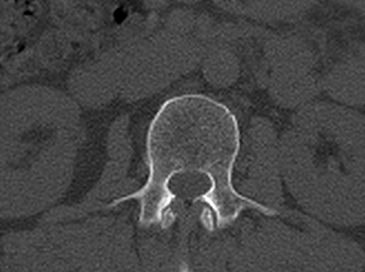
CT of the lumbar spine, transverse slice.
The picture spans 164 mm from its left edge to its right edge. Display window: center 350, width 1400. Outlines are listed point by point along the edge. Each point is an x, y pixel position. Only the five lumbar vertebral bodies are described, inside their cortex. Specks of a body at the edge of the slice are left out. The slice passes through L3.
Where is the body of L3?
Outline (182, 96) (205, 96) (235, 120) (238, 150) (226, 178) (214, 178) (197, 167) (155, 176) (151, 126) (167, 104).
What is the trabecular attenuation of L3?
The cancellous bone of L3 measures about 90 HU.